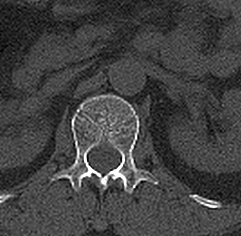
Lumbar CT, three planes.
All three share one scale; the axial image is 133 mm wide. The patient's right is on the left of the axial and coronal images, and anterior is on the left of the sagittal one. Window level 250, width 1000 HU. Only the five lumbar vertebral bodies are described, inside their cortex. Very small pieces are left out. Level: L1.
Image 1, axial: L1, about 140 HU.
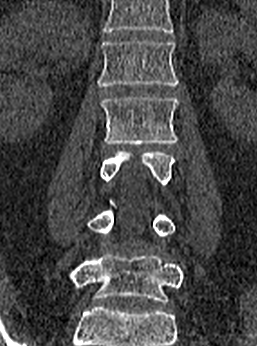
Image 2, coronal: L1, L2, L3 and L5.
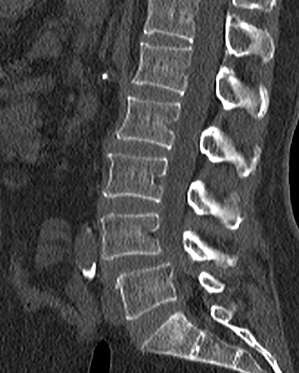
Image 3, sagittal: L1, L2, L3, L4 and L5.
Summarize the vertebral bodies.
- The cancellous bone measures about 130 HU at L1, 130 HU at L2, 120 HU at L3, 120 HU at L4 and 130 HU at L5.
- Lordosis from the top of L1 to the bottom of L5 measures about 25°.
- Heights of L4 within the cortex: about 24 mm anterior, 20 mm central, 21 mm posterior.
- Heights of L5 within the cortex: about 25 mm anterior, 19 mm central, 20 mm posterior.